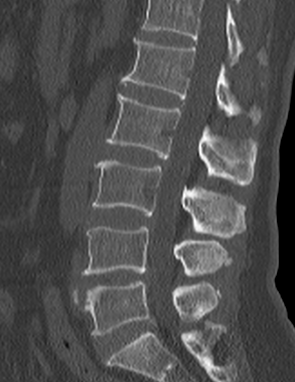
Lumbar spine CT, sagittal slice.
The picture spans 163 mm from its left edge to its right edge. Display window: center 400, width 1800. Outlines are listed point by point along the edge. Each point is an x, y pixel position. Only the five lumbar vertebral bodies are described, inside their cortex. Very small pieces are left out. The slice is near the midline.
Findings: Lumbar vertebral bodies on this slice: L1, L2, L3, L4 and L5. The angle between the upper endplate of L1 and the lower endplate of L5 is about 30°. Heights of L5 within the cortex: about 25 mm anterior, 18 mm central, 20 mm posterior.
Position of the L1 vertebral body: outline 141,42 162,48 194,50 192,65 185,73 187,86 184,94 160,85 140,85 129,79 136,70.
L2 vertebral body: outline 122,100 133,101 144,108 178,111 174,128 167,133 170,145 166,156 143,145 112,143 121,118.
Position of the L3 vertebral body: outline 106,163 144,170 159,168 158,184 150,190 154,196 150,213 132,205 96,206.
Position of the L4 vertebral body: outline 95,228 112,232 144,230 147,242 143,249 143,269 122,266 88,274 92,267 92,240 89,232.
The L5 vertebral body is at outline 136,283 143,285 147,318 128,319 106,334 96,335 97,324 90,304 90,292 107,286 129,288.